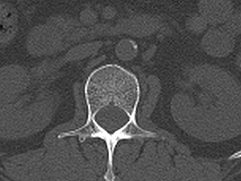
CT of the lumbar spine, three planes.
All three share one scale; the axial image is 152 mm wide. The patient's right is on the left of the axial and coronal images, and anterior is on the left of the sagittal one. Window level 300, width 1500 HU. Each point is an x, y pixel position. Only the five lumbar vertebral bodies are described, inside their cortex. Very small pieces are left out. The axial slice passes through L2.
Image 1, axial: L2 vertebral body at (110, 83).
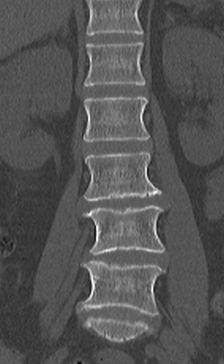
Image 2, coronal: L1 vertebral body at (109, 63); L2 vertebral body at (109, 118); L3 vertebral body at (112, 175); L4 vertebral body at (134, 228); L5 vertebral body at (133, 285).
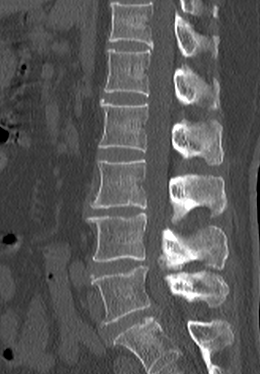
Image 3, sagittal: L1 vertebral body at (126, 73); L2 vertebral body at (123, 123); L3 vertebral body at (118, 187); L4 vertebral body at (118, 237); L5 vertebral body at (122, 293).
The cancellous bone measures about 160 HU at L1, 160 HU at L2, 150 HU at L3, 140 HU at L4 and 160 HU at L5. The angle between the upper endplate of L1 and the lower endplate of L5 is about 25°. Heights of L1 within the cortex: about 26 mm anterior, 23 mm central, 25 mm posterior. Inside its endplates, L3 is about 29 mm high at the front, 25 mm centrally and 28 mm at the back.